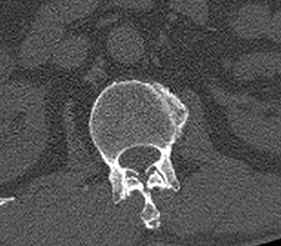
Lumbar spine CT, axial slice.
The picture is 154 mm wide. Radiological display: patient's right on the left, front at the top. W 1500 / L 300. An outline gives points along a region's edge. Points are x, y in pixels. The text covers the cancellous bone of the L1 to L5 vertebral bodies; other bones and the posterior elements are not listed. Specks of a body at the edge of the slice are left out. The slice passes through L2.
The L2 vertebral body is shown. Cross-sectional area of the cancellous bone of L2: about 15.0 cm². The cancellous bone of L2 measures about 150 HU.
The L2 vertebral body is at outline (132, 82) (151, 88) (158, 85) (167, 91) (184, 112) (182, 123) (167, 149) (135, 144) (109, 162) (94, 141) (92, 112) (105, 91).